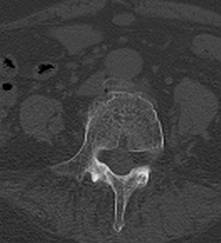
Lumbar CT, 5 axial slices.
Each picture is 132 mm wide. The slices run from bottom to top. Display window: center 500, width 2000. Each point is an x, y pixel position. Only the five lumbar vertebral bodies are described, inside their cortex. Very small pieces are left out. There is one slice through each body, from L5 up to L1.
Image 1, axial: body of L5 at (132, 117).
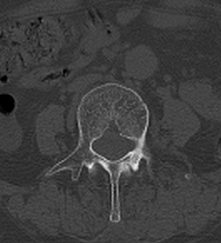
Image 2, axial: body of L4 at (109, 103).
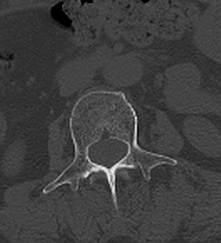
Image 3, axial: body of L3 at (98, 111).
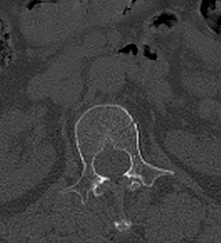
Image 4, axial: body of L2 at (100, 126).
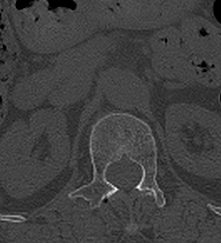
Image 5, axial: body of L1 at (117, 135).
Trabecular attenuation: 100 HU at L1, 80 HU at L2, 80 HU at L3, 80 HU at L4 and 100 HU at L5.